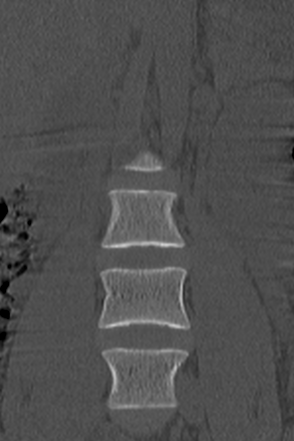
CT of the lumbar spine, coronal slice.
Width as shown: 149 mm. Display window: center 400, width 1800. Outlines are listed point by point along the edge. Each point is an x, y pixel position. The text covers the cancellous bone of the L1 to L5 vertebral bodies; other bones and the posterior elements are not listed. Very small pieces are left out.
Findings: The slice cuts through L2, L3, L4 and L5.
L2 vertebral body: outline 143,160 154,162 160,167 155,170 141,171 138,169 138,164.
The L3 vertebral body is at outline 122,191 172,194 168,213 182,244 106,246 118,212 115,193.
L4 vertebral body: outline 121,269 185,271 180,302 189,327 168,322 116,322 101,328 109,295 103,272.
Position of the L5 vertebral body: outline 135,348 162,348 186,355 173,370 169,403 115,405 116,375 105,352.